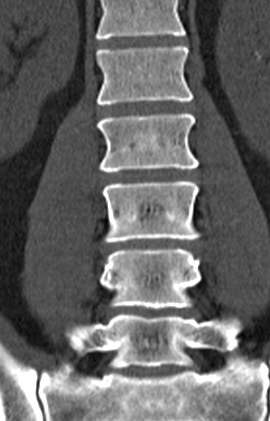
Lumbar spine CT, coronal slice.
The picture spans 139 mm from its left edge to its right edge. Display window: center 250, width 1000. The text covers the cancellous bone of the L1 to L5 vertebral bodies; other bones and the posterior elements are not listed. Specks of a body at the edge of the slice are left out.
The slice cuts through L1, L2, L3, L4 and L5.